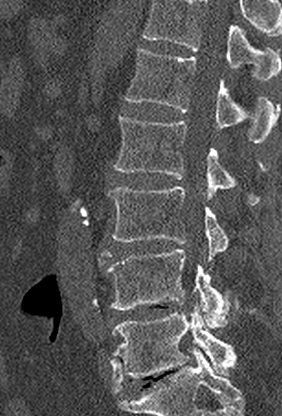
Lumbar spine CT, sagittal slice.
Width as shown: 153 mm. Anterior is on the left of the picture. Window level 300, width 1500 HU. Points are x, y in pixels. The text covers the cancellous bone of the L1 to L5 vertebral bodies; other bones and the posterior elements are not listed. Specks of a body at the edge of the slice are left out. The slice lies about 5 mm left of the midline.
{"body of L1": "(164, 79)", "body of L2": "(147, 147)", "body of L3": "(142, 214)", "body of L4": "(155, 276)", "body of L5": "(147, 344)"}
Lumbar vertebral bodies on this slice: L1, L2, L3, L4 and L5. The cancellous bone measures about 100 HU at L1, 100 HU at L2, 80 HU at L3, 110 HU at L4 and 160 HU at L5. The angle between the upper endplate of L1 and the lower endplate of L5 is about 25°. Inside its endplates, L2 is about 28 mm high at the front, 25 mm centrally and 27 mm at the back.